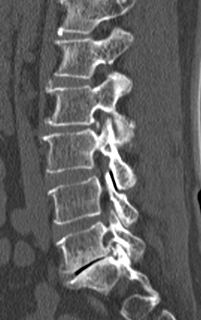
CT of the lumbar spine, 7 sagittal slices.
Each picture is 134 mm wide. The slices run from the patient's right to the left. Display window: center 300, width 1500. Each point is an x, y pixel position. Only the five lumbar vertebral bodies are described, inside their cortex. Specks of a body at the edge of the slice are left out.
Image 1, 12 mm right of the midline: L1 vertebral body at (81, 54); L2 vertebral body at (76, 105); L3 vertebral body at (68, 151); L4 vertebral body at (72, 201); L5 vertebral body at (78, 245).
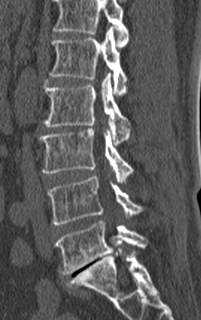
Image 2, 8 mm right of the midline: L1 vertebral body at (76, 59); L2 vertebral body at (69, 107); L3 vertebral body at (66, 151); L4 vertebral body at (70, 201); L5 vertebral body at (77, 246).
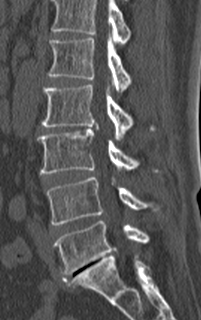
Image 3, 4 mm right of the midline: L1 vertebral body at (72, 58); L2 vertebral body at (66, 107); L3 vertebral body at (63, 151); L4 vertebral body at (70, 201); L5 vertebral body at (76, 247).
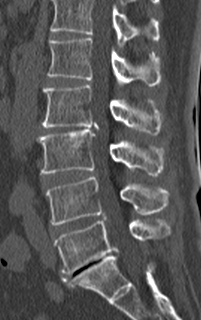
Image 4, near the midline: L1 vertebral body at (69, 58); L2 vertebral body at (65, 108); L3 vertebral body at (63, 151); L4 vertebral body at (70, 201); L5 vertebral body at (75, 246).
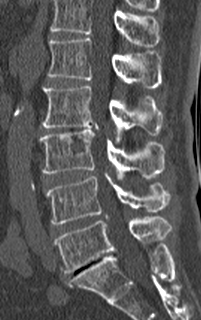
Image 5, 4 mm left of the midline: L1 vertebral body at (68, 57); L2 vertebral body at (66, 108); L3 vertebral body at (60, 158); L4 vertebral body at (70, 201); L5 vertebral body at (75, 246).
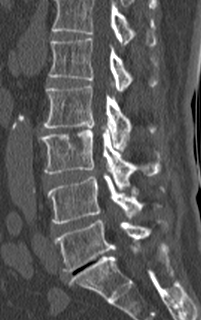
Image 6, 8 mm left of the midline: L1 vertebral body at (72, 58); L2 vertebral body at (69, 108); L3 vertebral body at (62, 157); L4 vertebral body at (71, 201); L5 vertebral body at (79, 244).
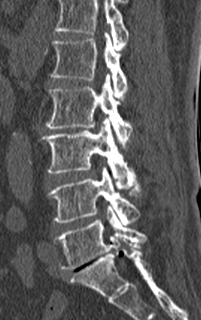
Image 7, 12 mm left of the midline: L1 vertebral body at (76, 59); L2 vertebral body at (73, 108); L3 vertebral body at (71, 153); L4 vertebral body at (76, 200); L5 vertebral body at (81, 244).
Trabecular attenuation: 100 HU at L1, 110 HU at L2, 130 HU at L3, 130 HU at L4 and 140 HU at L5. The angle between the upper endplate of L1 and the lower endplate of L5 is about 40°. Inside its endplates, L1 is about 23 mm high at the front, 24 mm centrally and 25 mm at the back. Heights of L2 within the cortex: about 25 mm anterior, 23 mm central, 25 mm posterior.